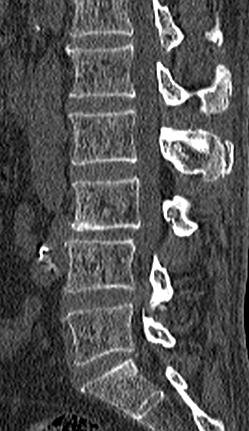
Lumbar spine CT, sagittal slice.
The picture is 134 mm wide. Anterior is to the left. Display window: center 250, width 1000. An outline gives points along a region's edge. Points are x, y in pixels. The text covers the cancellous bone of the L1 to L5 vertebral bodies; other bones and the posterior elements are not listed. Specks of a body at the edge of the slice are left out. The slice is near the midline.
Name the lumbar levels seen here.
L1, L2, L3, L4 and L5.
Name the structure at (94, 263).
The L4 vertebral body.
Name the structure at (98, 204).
The L3 vertebral body.
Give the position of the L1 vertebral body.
Outline 129,46 128,80 133,92 131,96 72,96 77,84 77,64 70,50 104,51.
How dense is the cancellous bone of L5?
Mean attenuation inside L5: about 110 HU.